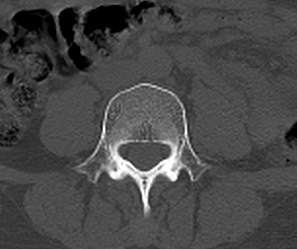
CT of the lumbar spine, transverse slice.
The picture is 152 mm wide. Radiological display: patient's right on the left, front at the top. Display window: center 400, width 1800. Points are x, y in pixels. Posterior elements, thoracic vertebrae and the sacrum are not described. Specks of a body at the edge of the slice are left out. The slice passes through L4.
The L4 vertebral body is shown. Cross-sectional area of the cancellous bone of L4: about 10.0 cm². The cancellous bone of L4 measures about 210 HU.
{"body of L4": "(144, 113)"}